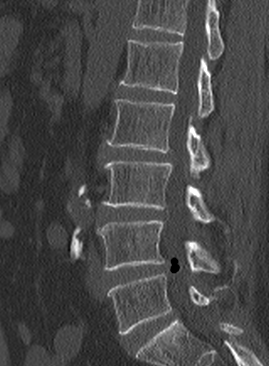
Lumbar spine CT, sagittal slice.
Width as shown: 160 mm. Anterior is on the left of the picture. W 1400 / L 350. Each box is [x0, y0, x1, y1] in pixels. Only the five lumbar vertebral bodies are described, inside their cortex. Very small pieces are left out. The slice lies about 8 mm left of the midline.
{"L1 vertebral body": "box [123, 42, 181, 91]", "L2 vertebral body": "box [112, 101, 172, 150]", "L3 vertebral body": "box [108, 162, 170, 208]", "L4 vertebral body": "box [103, 222, 162, 270]", "L5 vertebral body": "box [110, 276, 170, 332]"}
The slice cuts through L1, L2, L3, L4 and L5. Trabecular attenuation: 90 HU at L1, 70 HU at L2, 110 HU at L3, 100 HU at L4 and 80 HU at L5.